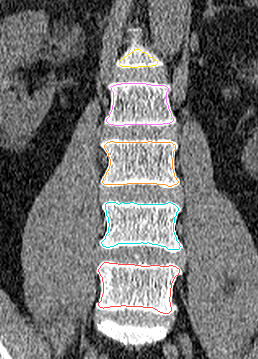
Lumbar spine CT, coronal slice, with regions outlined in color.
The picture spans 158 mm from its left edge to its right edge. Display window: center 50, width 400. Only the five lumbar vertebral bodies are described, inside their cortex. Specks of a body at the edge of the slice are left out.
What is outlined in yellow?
The body of L1.
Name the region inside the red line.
The body of L5.
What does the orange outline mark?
The cancellous bone of the body of L3. Mean attenuation inside L3: about 120 HU.
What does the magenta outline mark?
The body of L2.
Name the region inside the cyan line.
The cancellous bone of the body of L4.